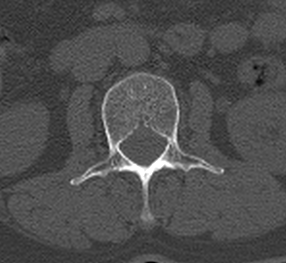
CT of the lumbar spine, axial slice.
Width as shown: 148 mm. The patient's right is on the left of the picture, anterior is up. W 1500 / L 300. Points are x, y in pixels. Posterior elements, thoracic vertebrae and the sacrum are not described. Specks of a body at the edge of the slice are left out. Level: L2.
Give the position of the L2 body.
(141, 99).
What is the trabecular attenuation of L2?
The cancellous bone of L2 measures about 130 HU.